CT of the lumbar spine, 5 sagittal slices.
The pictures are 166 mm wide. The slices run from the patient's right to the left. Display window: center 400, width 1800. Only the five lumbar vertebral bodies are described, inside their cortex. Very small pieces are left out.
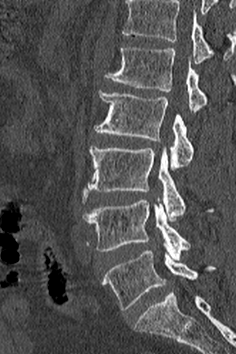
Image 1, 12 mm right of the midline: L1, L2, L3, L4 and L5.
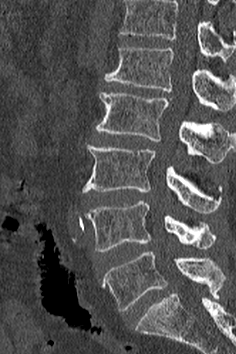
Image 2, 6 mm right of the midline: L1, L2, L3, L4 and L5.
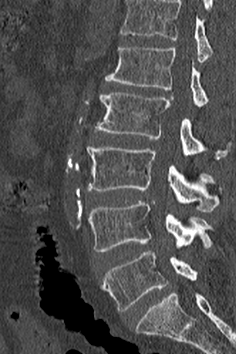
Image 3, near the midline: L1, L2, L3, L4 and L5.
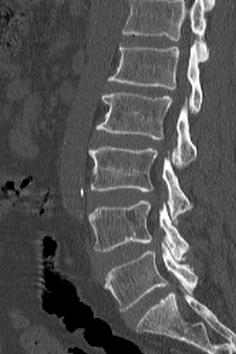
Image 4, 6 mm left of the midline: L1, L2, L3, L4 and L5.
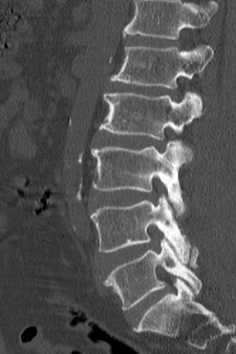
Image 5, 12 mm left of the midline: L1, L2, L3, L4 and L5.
Summary: Trabecular attenuation: 140 HU at L1, 170 HU at L2, 160 HU at L3, 150 HU at L4 and 170 HU at L5. The angle between the upper endplate of L1 and the lower endplate of L5 is about 35°. Inside its endplates, L2 is about 27 mm high at the front, 25 mm centrally and 28 mm at the back. Inside its endplates, L1 is about 23 mm high at the front, 24 mm centrally and 27 mm at the back.